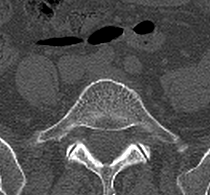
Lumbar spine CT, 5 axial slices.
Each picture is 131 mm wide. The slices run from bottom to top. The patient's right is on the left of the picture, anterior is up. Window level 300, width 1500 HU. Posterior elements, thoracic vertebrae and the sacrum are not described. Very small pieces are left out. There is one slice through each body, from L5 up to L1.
Image 1, axial: L5, about 180 HU.
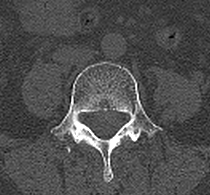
Image 2, axial: L4, about 150 HU.
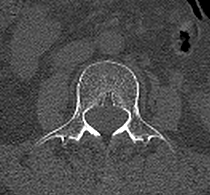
Image 3, axial: L3, about 110 HU.
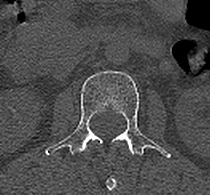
Image 4, axial: L2, about 120 HU.
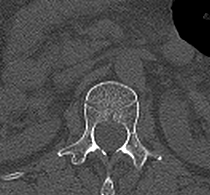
Image 5, axial: L1, about 140 HU.
Summary: The cancellous bone measures about 130 HU at L1, 120 HU at L2, 120 HU at L3, 120 HU at L4 and 140 HU at L5.